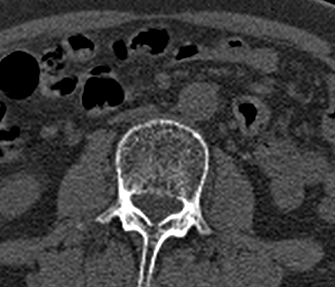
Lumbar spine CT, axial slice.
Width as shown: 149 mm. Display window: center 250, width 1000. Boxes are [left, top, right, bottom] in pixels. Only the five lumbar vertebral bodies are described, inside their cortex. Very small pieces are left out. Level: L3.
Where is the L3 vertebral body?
Box [120, 123, 206, 201].
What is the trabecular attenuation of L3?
The cancellous bone of L3 measures about 80 HU.